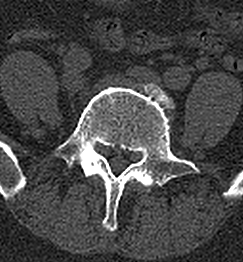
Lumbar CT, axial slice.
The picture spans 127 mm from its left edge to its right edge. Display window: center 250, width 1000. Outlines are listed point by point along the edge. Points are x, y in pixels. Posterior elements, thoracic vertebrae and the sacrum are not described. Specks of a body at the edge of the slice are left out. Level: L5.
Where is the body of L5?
Outline (111, 90) (131, 90) (161, 111) (168, 130) (166, 158) (153, 159) (141, 149) (100, 140) (90, 145) (76, 139) (91, 103).
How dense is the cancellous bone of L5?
Trabecular attenuation at L5 is about 170 HU.